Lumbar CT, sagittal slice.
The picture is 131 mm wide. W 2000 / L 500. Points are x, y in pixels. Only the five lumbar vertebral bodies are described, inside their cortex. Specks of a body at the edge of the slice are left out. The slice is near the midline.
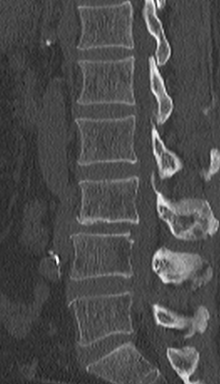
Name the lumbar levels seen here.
L1, L2, L3, L4 and L5.
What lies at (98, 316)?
The L5 body.
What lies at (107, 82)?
The L1 body.
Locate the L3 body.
(113, 200).
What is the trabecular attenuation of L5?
Mean attenuation inside L5: about 100 HU.